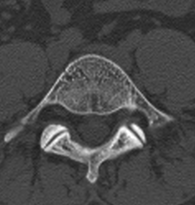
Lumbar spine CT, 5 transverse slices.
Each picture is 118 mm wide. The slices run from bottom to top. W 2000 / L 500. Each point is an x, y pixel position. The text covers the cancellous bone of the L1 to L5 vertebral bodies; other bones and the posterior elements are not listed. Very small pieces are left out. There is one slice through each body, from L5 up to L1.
Image 1, axial: body of L5 at (92, 84).
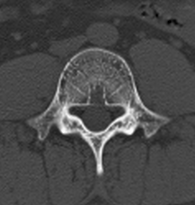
Image 2, axial: body of L4 at (91, 67).
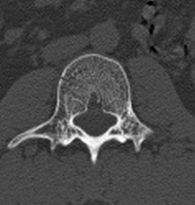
Image 3, axial: body of L3 at (90, 75).
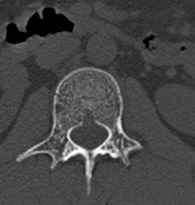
Image 4, axial: body of L2 at (87, 89).
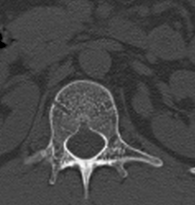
Image 5, axial: body of L1 at (83, 102).
The cancellous bone measures about 200 HU at L1, 220 HU at L2, 220 HU at L3, 230 HU at L4 and 210 HU at L5.